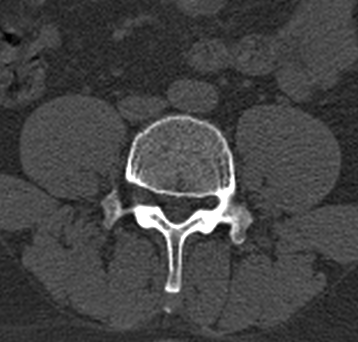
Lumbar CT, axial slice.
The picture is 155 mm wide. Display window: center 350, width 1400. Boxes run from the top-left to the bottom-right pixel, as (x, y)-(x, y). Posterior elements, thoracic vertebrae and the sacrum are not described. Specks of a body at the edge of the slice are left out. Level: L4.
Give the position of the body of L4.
Box (131, 119)-(230, 195).
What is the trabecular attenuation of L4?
Mean attenuation inside L4: about 170 HU.